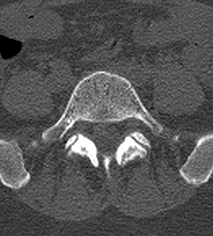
CT of the lumbar spine, 5 axial slices.
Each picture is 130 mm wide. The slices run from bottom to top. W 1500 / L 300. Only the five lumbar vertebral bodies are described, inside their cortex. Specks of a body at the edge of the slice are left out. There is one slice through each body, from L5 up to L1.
Image 1, axial: L5, about 250 HU.
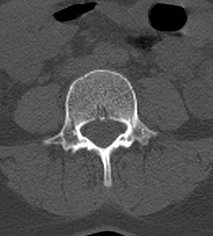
Image 2, axial: L4, about 210 HU.
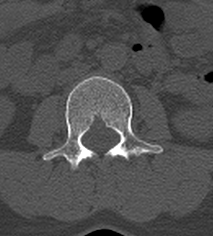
Image 3, axial: L3, about 210 HU.
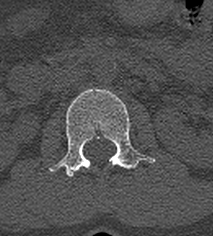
Image 4, axial: L2, about 220 HU.
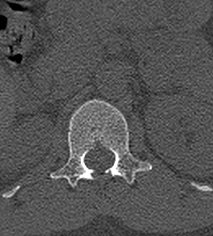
Image 5, axial: L1, about 230 HU.
Summary: Trabecular attenuation: 230 HU at L1, 220 HU at L2, 220 HU at L3, 220 HU at L4 and 230 HU at L5.